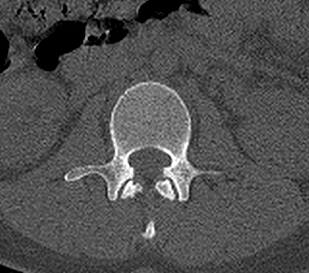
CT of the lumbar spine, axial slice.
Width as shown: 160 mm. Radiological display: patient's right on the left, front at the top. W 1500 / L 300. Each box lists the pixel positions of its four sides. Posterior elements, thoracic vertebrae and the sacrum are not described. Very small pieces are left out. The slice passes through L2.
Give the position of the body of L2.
Box left=111, top=82, right=189, bottom=159.
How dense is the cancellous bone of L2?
Trabecular attenuation at L2 is about 240 HU.